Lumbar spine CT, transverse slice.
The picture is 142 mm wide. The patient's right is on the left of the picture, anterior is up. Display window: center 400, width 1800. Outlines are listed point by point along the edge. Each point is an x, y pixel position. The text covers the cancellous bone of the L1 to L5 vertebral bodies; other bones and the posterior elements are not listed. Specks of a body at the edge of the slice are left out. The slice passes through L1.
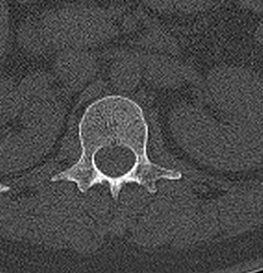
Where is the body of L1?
Outline 108,98 129,100 140,110 146,129 142,153 118,142 86,152 81,124 90,107.
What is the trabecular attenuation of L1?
Mean attenuation inside L1: about 200 HU.